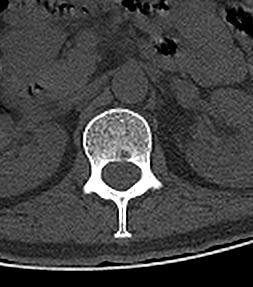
CT of the lumbar spine, transverse slice.
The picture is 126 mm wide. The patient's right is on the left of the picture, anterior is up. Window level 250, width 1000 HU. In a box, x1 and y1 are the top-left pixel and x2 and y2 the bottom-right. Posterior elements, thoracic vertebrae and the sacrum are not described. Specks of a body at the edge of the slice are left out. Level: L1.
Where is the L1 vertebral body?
Box x1=85 y1=111 x2=148 y2=168.
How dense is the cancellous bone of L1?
The cancellous bone of L1 measures about 270 HU.